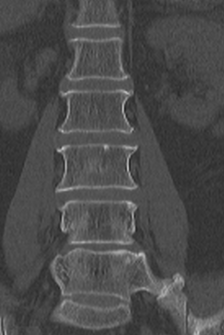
Lumbar CT, coronal slice.
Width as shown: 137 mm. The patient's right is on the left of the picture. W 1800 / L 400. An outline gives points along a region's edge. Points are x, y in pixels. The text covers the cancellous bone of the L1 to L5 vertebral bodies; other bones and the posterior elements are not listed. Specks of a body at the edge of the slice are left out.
Findings: The slice cuts through L1, L2, L3, L4 and L5. The cancellous bone measures about 70 HU at L1, 40 HU at L2, 80 HU at L3, 90 HU at L4 and 110 HU at L5.
The L1 body is at outline 115,39 121,41 119,63 124,77 70,78 78,57 75,41.
Position of the L2 body: outline 118,92 127,95 122,114 130,132 62,130 70,113 67,94.
The L3 body is at outline 83,147 133,148 127,160 127,171 134,187 61,189 67,172 62,150.
L4 body: outline 83,201 127,202 134,206 132,230 126,233 129,241 75,241 76,231 63,227 64,208 70,202.
Position of the L5 body: outline 77,250 132,253 142,258 142,285 132,289 127,298 98,292 65,295 55,265 59,256.